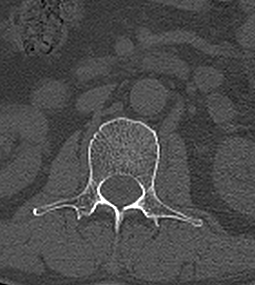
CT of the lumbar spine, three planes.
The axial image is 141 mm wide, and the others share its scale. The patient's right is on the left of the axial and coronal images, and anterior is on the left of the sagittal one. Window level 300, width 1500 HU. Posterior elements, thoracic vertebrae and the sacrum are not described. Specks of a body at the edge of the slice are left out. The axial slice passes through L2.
Image 1, axial: L2, about 120 HU.
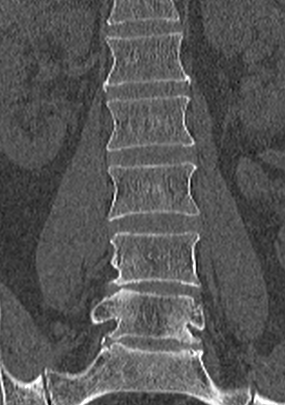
Image 2, coronal: L1, L2, L3, L4 and L5.
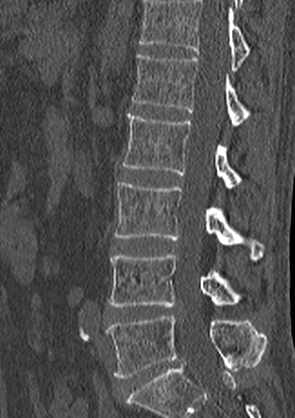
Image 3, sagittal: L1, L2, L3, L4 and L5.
Summary: The cancellous bone measures about 100 HU at L1, 100 HU at L2, 100 HU at L3, 100 HU at L4 and 130 HU at L5. Lordosis from the top of L1 to the bottom of L5 measures about 25°. Inside its endplates, L5 is about 28 mm high at the front, 23 mm centrally and 24 mm at the back. Inside its endplates, L2 is about 28 mm high at the front, 25 mm centrally and 28 mm at the back.